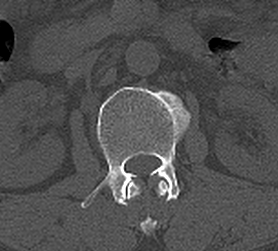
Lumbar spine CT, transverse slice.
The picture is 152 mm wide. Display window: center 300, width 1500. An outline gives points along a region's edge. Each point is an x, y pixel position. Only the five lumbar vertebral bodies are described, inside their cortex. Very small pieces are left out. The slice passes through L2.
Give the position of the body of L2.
Outline (124, 89) (166, 94) (177, 104) (185, 122) (175, 136) (170, 157) (140, 151) (120, 166) (109, 162) (99, 137) (100, 117) (104, 105).
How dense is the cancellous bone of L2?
Mean attenuation inside L2: about 160 HU.